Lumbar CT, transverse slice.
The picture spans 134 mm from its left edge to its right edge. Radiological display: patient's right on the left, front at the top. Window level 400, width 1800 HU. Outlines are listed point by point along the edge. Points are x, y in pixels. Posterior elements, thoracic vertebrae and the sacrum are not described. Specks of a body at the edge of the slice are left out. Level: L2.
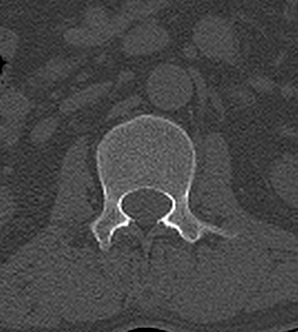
The L2 vertebral body is shown. It measures about 42 mm across and 38 mm from front to back on this slice.
{"L2 vertebral body": "outline 141,117 173,124 193,148 193,175 181,203 153,186 108,200 99,147 116,128"}